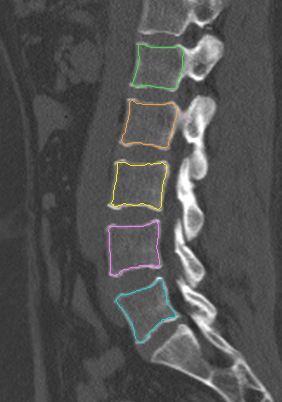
CT of the lumbar spine, sagittal slice, with regions outlined in color.
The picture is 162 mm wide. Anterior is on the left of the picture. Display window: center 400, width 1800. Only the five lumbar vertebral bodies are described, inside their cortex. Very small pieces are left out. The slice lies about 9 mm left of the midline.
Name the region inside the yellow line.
The cancellous bone of the body of L3. Mean attenuation inside L3: about 140 HU.
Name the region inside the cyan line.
The body of L5.
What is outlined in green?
The cancellous bone of the body of L1. Mean attenuation inside L1: about 140 HU.
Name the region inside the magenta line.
The cancellous bone of the body of L4.
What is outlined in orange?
The cancellous bone of the body of L2.